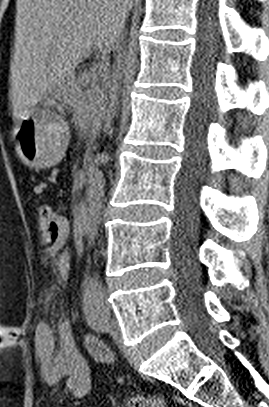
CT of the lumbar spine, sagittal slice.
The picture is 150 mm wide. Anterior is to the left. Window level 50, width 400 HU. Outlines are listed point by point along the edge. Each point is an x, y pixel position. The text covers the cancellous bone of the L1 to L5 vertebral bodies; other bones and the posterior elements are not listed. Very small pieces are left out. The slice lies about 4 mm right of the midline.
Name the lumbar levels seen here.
L1, L2, L3, L4 and L5.
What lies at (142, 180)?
The L3 vertebral body.
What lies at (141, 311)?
The L5 vertebral body.
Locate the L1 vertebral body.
Outline 143,39 173,44 192,43 188,63 188,88 179,84 156,86 138,83 144,68.
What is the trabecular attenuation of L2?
The cancellous bone of L2 measures about 130 HU.